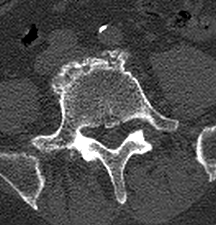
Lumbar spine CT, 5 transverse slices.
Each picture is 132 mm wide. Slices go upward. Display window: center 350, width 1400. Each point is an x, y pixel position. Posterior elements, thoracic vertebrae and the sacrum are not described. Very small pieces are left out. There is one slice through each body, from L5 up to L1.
Image 1, axial: L5 body at (103, 93).
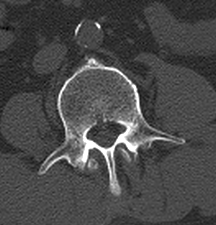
Image 2, axial: L4 body at (94, 92).
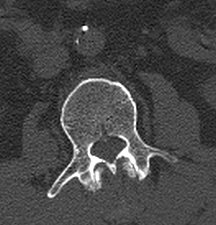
Image 3, axial: L3 body at (95, 108).
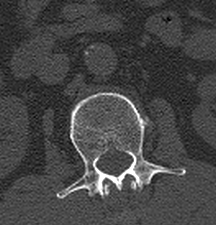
Image 4, axial: L2 body at (104, 121).
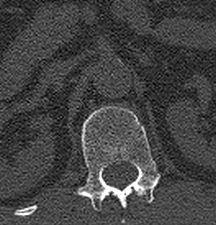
Image 5, axial: L1 body at (110, 134).
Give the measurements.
The cancellous bone measures about 140 HU at L1, 150 HU at L2, 150 HU at L3, 140 HU at L4 and 140 HU at L5.